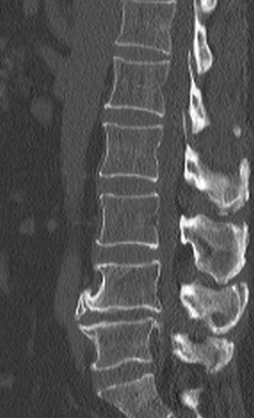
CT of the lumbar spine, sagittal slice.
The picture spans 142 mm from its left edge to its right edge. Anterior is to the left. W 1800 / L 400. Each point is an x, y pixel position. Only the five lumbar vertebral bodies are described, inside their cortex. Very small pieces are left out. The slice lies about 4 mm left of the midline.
The slice shows the L1, L2, L3, L4 and L5 vertebral bodies. Trabecular attenuation: 100 HU at L1, 130 HU at L2, 110 HU at L3, 110 HU at L4 and 110 HU at L5. The angle between the upper endplate of L1 and the lower endplate of L5 is about 10°.
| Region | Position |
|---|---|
| L1 body | (136, 86) |
| L2 body | (131, 150) |
| L3 body | (126, 220) |
| L4 body | (125, 285) |
| L5 body | (117, 342) |